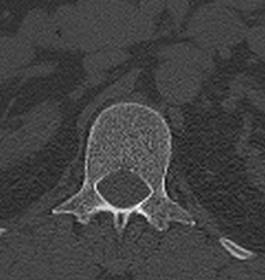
CT of the lumbar spine, axial slice.
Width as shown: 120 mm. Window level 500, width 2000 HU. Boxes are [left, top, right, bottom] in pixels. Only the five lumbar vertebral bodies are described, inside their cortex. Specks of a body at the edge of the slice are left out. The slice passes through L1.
The L1 vertebral body is at box [87, 105, 168, 187].
The slice cuts through the L1 vertebral body. Here it is about 37 mm across and 37 mm from front to back.